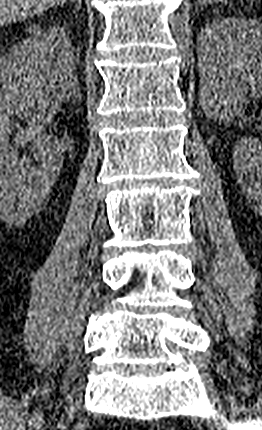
CT of the lumbar spine, coronal slice.
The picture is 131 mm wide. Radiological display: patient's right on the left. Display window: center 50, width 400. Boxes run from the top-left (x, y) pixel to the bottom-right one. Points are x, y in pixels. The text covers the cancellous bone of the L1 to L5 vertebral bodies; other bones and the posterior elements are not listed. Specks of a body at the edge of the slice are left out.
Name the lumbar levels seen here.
L1, L2, L3, L4 and L5.
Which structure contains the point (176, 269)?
The L4 vertebral body.
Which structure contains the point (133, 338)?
The L5 vertebral body.
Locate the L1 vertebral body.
Box (99, 59) to (183, 114).
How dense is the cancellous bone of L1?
The cancellous bone of L1 measures about 100 HU.